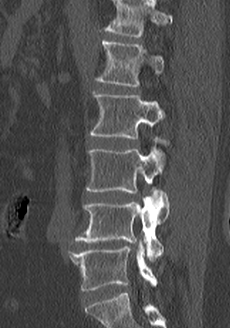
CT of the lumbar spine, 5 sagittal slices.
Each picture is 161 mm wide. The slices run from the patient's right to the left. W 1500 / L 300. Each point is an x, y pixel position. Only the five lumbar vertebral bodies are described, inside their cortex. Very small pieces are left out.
Image 1, 12 mm right of the midline: L1 body at (123, 57); L2 body at (119, 115); L3 body at (111, 171); L4 body at (108, 222); L5 body at (101, 268).
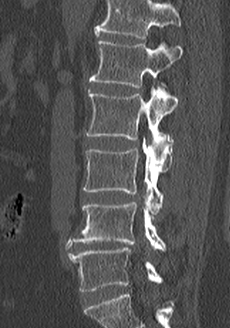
Image 2, 6 mm right of the midline: L1 body at (123, 64); L2 body at (113, 116); L3 body at (106, 171); L4 body at (105, 222); L5 body at (98, 268).
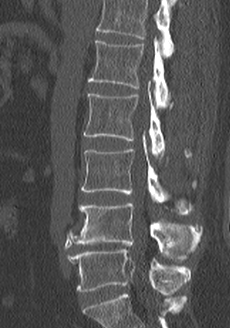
Image 3, near the midline: L1 body at (118, 64); L2 body at (111, 116); L3 body at (105, 171); L4 body at (111, 224); L5 body at (98, 269).
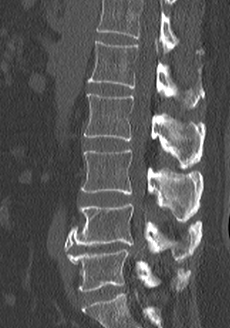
Image 4, 6 mm left of the midline: L1 body at (113, 64); L2 body at (109, 115); L3 body at (105, 171); L4 body at (104, 224); L5 body at (100, 269).
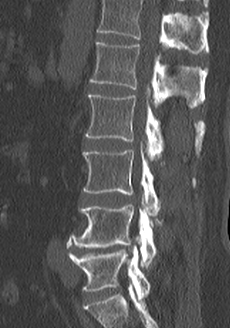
Image 5, 12 mm left of the midline: L1 body at (115, 64); L2 body at (112, 117); L3 body at (107, 171); L4 body at (108, 225); L5 body at (102, 269).
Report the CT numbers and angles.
- The cancellous bone measures about 110 HU at L1, 100 HU at L2, 90 HU at L3, 110 HU at L4 and 100 HU at L5.
- Lordosis from the top of L1 to the bottom of L5 measures about 10°.
- Heights of L4 within the cortex: about 25 mm anterior, 22 mm central, 26 mm posterior.
- Heights of L2 within the cortex: about 30 mm anterior, 26 mm central, 28 mm posterior.